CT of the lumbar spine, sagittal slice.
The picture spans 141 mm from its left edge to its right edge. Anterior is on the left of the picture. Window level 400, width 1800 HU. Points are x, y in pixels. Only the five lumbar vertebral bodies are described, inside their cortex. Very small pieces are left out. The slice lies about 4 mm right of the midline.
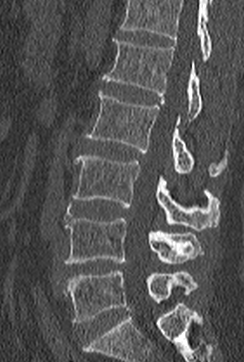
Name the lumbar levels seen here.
L1, L2, L3, L4 and L5.
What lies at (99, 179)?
The L3 vertebral body.
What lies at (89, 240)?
The L4 vertebral body.
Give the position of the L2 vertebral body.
(130, 123).
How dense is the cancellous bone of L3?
The cancellous bone of L3 measures about 130 HU.